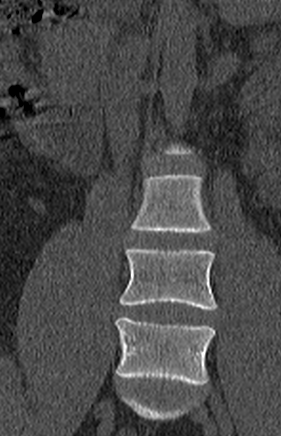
Lumbar CT, coronal slice.
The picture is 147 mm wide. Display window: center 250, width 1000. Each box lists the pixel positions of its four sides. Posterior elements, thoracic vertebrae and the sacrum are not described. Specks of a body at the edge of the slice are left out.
Findings: The slice shows the L3, L4 and L5 vertebral bodies. The cancellous bone measures about 170 HU at L3, 150 HU at L4 and 200 HU at L5.
L3 vertebral body: box left=135, top=177, right=208, bottom=230.
Position of the L4 vertebral body: box left=122, top=249, right=215, bottom=309.
Position of the L5 vertebral body: box left=117, top=320, right=213, bottom=383.